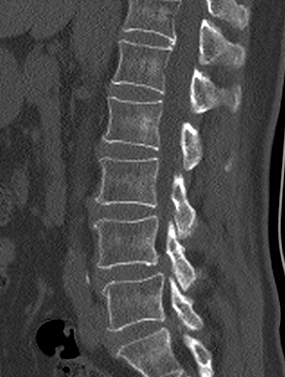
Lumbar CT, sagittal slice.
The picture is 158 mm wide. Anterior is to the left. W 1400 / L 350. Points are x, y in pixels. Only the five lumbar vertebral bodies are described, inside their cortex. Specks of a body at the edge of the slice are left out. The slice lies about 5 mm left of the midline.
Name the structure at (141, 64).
The body of L1.
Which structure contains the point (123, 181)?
The body of L3.
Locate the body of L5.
(129, 301).
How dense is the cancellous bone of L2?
The cancellous bone of L2 measures about 180 HU.
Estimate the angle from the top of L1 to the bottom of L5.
The angle between the upper endplate of L1 and the lower endplate of L5 is about 20°.